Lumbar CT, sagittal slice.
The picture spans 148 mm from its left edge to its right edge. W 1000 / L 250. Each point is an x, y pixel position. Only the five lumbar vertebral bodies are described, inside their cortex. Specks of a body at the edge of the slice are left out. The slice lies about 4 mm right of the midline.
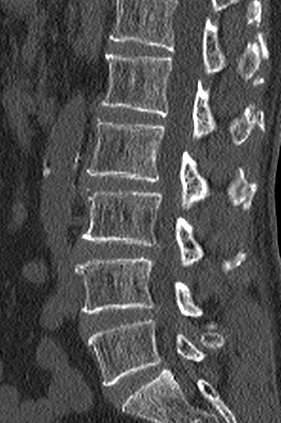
The body of L1 is at (137, 82).
Position of the body of L2: (123, 149).
The body of L3 is at (128, 216).
Position of the body of L4: (109, 283).
Position of the body of L5: (123, 349).
- The slice cuts through L1, L2, L3, L4 and L5.
- The cancellous bone measures about 110 HU at L1, 80 HU at L2, 90 HU at L3, 100 HU at L4 and 130 HU at L5.
- Lordosis from the top of L1 to the bottom of L5 measures about 25°.
- Inside its endplates, L4 is about 26 mm high at the front, 23 mm centrally and 25 mm at the back.